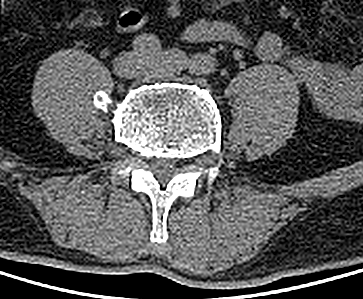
Lumbar spine CT, axial slice.
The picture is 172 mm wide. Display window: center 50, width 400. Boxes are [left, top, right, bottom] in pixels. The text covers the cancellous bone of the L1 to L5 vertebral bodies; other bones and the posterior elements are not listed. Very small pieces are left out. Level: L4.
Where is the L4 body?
Box [117, 86, 219, 154].
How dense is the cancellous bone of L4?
The cancellous bone of L4 measures about 120 HU.